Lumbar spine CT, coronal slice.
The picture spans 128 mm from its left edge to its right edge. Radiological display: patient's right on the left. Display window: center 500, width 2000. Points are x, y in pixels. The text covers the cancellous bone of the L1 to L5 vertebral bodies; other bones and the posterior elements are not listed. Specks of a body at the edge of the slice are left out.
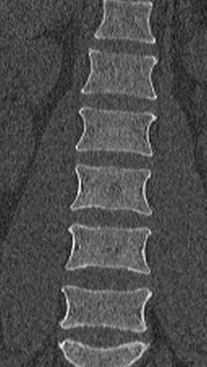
The slice shows the L1, L2, L3, L4 and L5 vertebral bodies. Trabecular attenuation: 240 HU at L1, 270 HU at L2, 300 HU at L3, 290 HU at L4 and 240 HU at L5.
{"body of L1": "(110, 73)", "body of L2": "(111, 131)", "body of L3": "(111, 188)", "body of L4": "(106, 248)", "body of L5": "(125, 310)"}